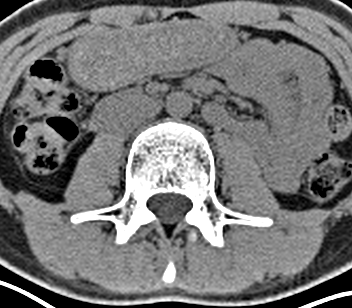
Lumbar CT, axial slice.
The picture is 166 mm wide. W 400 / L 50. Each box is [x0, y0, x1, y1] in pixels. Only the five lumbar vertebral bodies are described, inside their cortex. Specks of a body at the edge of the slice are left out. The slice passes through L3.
The slice cuts through the L3 vertebral body. The cancellous bone of L3 covers about 10.9 cm² here.
{"body of L3": "box [129, 126, 211, 203]"}